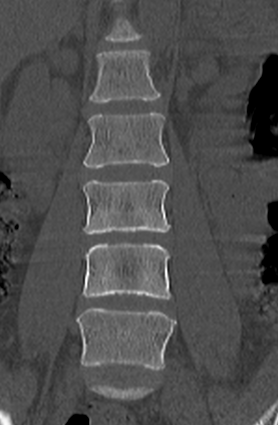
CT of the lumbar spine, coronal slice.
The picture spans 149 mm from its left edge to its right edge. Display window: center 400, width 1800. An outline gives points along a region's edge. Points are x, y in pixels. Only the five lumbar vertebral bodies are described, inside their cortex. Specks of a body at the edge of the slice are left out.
Position of the body of L1: outline 141,51 146,55 144,65 157,96 94,100 103,66 99,57 101,54.
Body of L2: outline 155,115 164,118 160,144 167,161 165,163 111,162 87,165 86,160 94,145 91,125 93,117.
The body of L3 is at outline 157,182 165,186 164,231 146,227 88,230 91,203 86,186.
Position of the body of L4: outline 97,247 157,247 164,251 166,296 128,291 88,295 89,256.
Body of L5: outline 88,312 160,314 173,320 164,342 163,366 155,368 134,360 84,363 86,343 80,318.
Findings: The slice cuts through L1, L2, L3, L4 and L5.